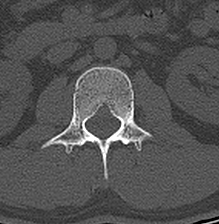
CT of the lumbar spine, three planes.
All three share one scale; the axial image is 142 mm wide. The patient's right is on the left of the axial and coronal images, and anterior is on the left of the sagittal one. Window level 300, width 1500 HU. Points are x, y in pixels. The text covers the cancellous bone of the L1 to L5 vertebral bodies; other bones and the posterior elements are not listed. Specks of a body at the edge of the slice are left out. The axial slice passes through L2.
Image 1, axial: body of L2 at (98, 85).
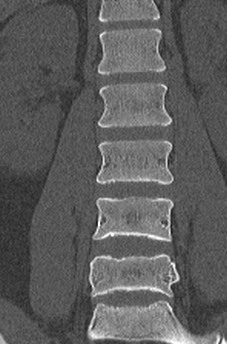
Image 2, coronal: body of L1 at (124, 51); body of L2 at (128, 104); body of L3 at (129, 160); body of L4 at (151, 215); body of L5 at (132, 272).
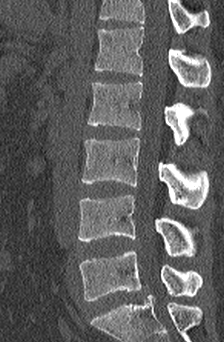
Image 3, sagittal: body of L1 at (118, 49); body of L2 at (110, 99); body of L3 at (107, 159); body of L4 at (100, 217); body of L5 at (100, 276).
Summary: The cancellous bone measures about 250 HU at L1, 250 HU at L2, 250 HU at L3, 240 HU at L4 and 240 HU at L5. The angle between the upper endplate of L1 and the lower endplate of L5 is under 10°. Heights of L2 within the cortex: about 27 mm anterior, 26 mm central, 30 mm posterior. Inside its endplates, L4 is about 26 mm high at the front, 22 mm centrally and 26 mm at the back.